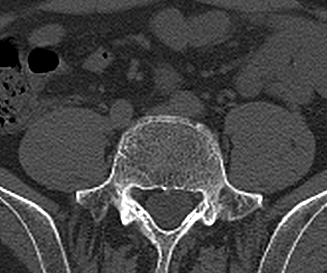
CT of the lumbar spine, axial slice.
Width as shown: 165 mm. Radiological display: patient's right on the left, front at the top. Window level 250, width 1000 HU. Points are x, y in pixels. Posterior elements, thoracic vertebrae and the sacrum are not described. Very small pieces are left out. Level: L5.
The slice cuts through the L5 vertebral body. Cross-sectional area of the cancellous bone of L5: about 15.7 cm². Mean attenuation inside L5: about 100 HU.
L5 vertebral body: (167, 152).